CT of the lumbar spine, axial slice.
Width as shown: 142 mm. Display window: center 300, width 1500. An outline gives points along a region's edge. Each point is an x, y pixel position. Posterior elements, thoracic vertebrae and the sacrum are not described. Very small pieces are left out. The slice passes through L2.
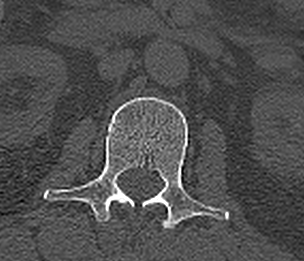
Position of the L2 body: outline (136, 100) (164, 102) (183, 117) (185, 145) (176, 181) (166, 179) (146, 158) (111, 177) (106, 172) (115, 115).
- The L2 vertebral body is shown.
- Here it is about 37 mm across and 38 mm from front to back.
- Trabecular attenuation at L2 is about 180 HU.